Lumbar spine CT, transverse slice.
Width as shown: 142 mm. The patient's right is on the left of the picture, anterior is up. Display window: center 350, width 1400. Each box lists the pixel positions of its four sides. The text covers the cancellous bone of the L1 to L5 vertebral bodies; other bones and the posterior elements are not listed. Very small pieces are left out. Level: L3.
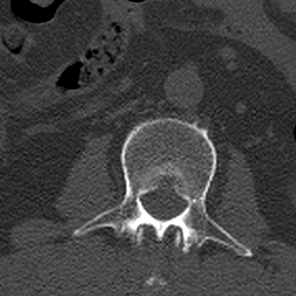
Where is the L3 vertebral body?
Box left=124, top=121, right=214, bottom=200.
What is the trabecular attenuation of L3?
Trabecular attenuation at L3 is about 130 HU.